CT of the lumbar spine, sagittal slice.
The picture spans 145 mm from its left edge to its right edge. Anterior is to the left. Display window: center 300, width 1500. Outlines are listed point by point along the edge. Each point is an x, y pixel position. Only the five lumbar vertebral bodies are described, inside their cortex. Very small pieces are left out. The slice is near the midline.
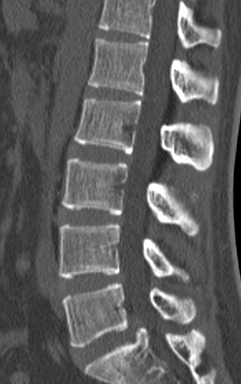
{"body of L1": "outline (98, 43) (146, 43) (144, 59) (139, 68) (140, 91) (91, 84) (98, 58)", "body of L2": "outline (87, 99) (95, 103) (138, 103) (136, 121) (121, 128) (122, 131) (133, 132) (130, 148) (86, 144) (78, 139)", "body of L3": "outline (70, 161) (124, 165) (124, 181) (106, 185) (121, 191) (119, 211) (103, 206) (68, 206)", "body of L4": "outline (64, 227) (116, 227) (117, 242) (102, 244) (99, 252) (116, 254) (117, 270) (63, 274)", "body of L5": "outline (119, 287) (121, 303) (117, 306) (123, 309) (124, 327) (107, 327) (85, 344) (74, 345) (66, 301) (76, 295)"}
The slice shows the L1, L2, L3, L4 and L5 vertebral bodies. Trabecular attenuation: 200 HU at L1, 230 HU at L2, 210 HU at L3, 210 HU at L4 and 220 HU at L5. The angle between the upper endplate of L1 and the lower endplate of L5 is about 30°.